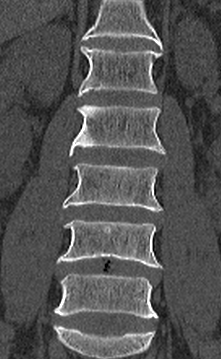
Lumbar spine CT, coronal slice.
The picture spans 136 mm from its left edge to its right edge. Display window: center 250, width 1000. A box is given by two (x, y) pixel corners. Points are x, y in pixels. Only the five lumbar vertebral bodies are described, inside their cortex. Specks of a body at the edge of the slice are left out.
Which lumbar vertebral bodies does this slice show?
L1, L2, L3, L4 and L5.
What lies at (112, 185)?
The L3 body.
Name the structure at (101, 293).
The L5 body.
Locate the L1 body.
Box (81, 50)-(156, 92).
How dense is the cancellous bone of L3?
Trabecular attenuation at L3 is about 140 HU.